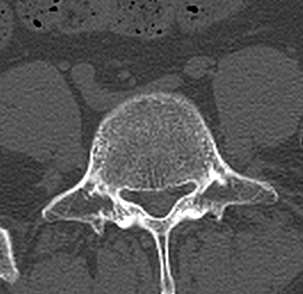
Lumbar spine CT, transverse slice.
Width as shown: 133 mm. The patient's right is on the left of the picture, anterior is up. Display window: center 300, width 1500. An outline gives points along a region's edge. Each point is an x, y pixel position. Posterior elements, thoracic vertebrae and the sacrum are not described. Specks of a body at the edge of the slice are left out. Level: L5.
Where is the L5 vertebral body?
Outline 145,95 173,95 193,108 215,147 222,178 205,187 185,180 153,190 91,183 89,169 103,125.
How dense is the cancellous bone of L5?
Trabecular attenuation at L5 is about 180 HU.